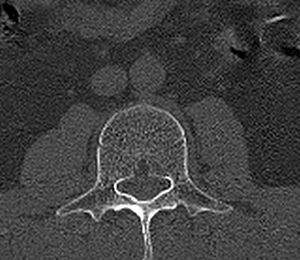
Lumbar spine CT, axial slice.
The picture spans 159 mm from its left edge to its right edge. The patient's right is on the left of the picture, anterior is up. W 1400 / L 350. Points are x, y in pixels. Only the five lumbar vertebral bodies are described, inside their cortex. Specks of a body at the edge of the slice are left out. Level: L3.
The slice cuts through the L3 vertebral body. Here it is about 46 mm across and 44 mm from front to back. The cancellous bone of L3 measures about 90 HU.
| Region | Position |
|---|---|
| body of L3 | (142, 131) |